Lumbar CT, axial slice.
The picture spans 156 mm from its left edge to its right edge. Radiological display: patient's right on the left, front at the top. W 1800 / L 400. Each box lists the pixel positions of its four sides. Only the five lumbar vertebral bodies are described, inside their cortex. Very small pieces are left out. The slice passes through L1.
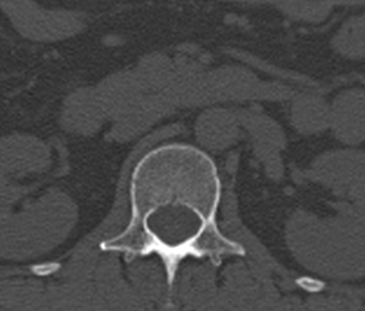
The L1 vertebral body is shown. Cross-sectional area of the cancellous bone of L1: about 7.6 cm². Mean attenuation inside L1: about 160 HU.
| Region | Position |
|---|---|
| L1 vertebral body | box left=135, top=149, right=217, bottom=217 |